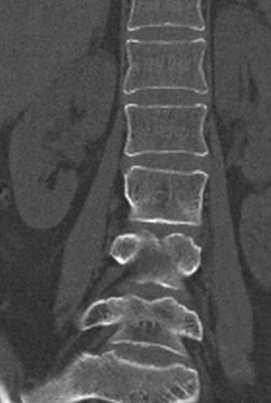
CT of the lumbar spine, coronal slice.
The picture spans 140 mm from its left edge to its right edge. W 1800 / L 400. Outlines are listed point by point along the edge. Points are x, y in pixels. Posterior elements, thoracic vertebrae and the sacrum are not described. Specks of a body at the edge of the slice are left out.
Lumbar vertebral bodies on this slice: L1, L2, L3, L4 and L5. Trabecular attenuation: 100 HU at L1, 80 HU at L2 and 130 HU at L3.
L1 vertebral body: outline 200,40 199,70 205,92 182,87 125,90 131,41 174,44.
Position of the L2 vertebral body: outline 129,106 202,106 201,138 205,145 204,154 184,151 142,151 129,154.
Position of the L3 vertebral body: outline 134,170 203,174 198,220 138,217 127,192 127,176, except outline 156,192 165,192 169,198 165,201 154,200 153,196.
L4 vertebral body, in 2 parts: outline 130,239 136,241 136,248 134,252 125,256 121,252 122,243; outline 176,237 188,240 197,250 197,261 191,270 182,269 175,262 169,240.
L5 vertebral body: outline 130,299 137,300 149,308 170,300 193,316 188,329 176,330 173,333 180,351 161,344 116,339 134,323 139,325 153,324 153,319 148,316 133,318 111,309 117,308.